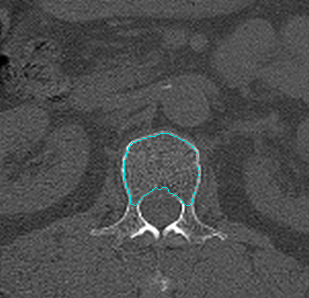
CT of the lumbar spine, axial slice, with colored outlines.
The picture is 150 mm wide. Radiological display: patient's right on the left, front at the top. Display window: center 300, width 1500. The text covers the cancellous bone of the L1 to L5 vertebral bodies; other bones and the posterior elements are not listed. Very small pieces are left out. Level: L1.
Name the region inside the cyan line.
The L1 body. The cancellous bone of L1 measures about 90 HU.